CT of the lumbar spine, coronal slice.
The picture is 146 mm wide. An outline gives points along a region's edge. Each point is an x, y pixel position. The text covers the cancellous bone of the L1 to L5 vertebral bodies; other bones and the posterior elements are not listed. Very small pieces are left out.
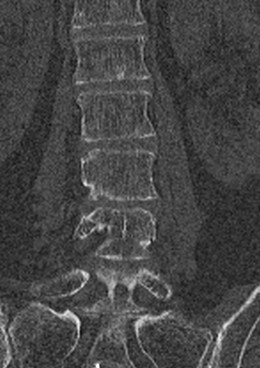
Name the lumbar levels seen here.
L1, L2, L3, L4 and L5.
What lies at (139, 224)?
The L4 vertebral body.
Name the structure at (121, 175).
The L3 vertebral body.
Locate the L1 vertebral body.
Outline (99, 37) (140, 37) (147, 76) (76, 81) (79, 56) (74, 41).